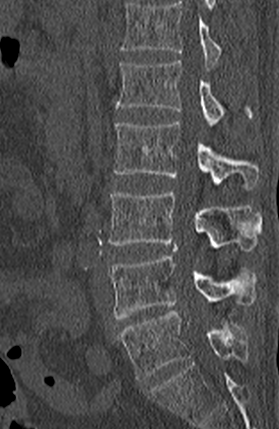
Lumbar spine CT, sagittal slice.
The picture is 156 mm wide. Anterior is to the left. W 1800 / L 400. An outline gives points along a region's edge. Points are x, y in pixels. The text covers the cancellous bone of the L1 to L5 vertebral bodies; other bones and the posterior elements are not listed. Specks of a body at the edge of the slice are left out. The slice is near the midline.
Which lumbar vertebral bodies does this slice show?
L1, L2, L3, L4 and L5.
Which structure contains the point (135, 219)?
The body of L3.
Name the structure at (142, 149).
The body of L2.
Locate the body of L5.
Outline 171,314 178,319 177,338 187,358 162,364 148,376 139,378 132,355 121,336 132,326 166,319.
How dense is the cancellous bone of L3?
The cancellous bone of L3 measures about 130 HU.